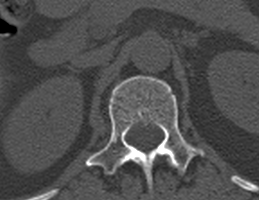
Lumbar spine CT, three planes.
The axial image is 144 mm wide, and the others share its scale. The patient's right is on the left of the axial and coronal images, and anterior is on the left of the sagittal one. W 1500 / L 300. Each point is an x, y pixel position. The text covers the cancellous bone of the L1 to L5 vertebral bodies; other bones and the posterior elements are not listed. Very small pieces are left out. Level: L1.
Image 1, axial: L1 vertebral body at (143, 97).
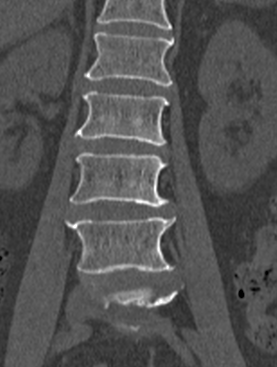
Image 2, coronal: L1 vertebral body at (119, 56); L2 vertebral body at (117, 116); L3 vertebral body at (110, 177); L4 vertebral body at (106, 243); L5 vertebral body at (126, 298).
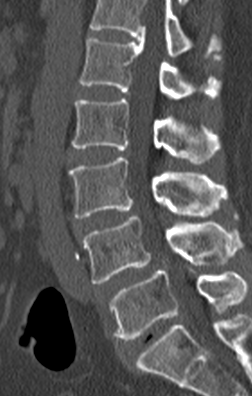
Image 3, sagittal: L1 vertebral body at (106, 61); L2 vertebral body at (97, 122); L3 vertebral body at (98, 187); L4 vertebral body at (111, 249); L5 vertebral body at (137, 306).
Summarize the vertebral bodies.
Trabecular attenuation: 150 HU at L1, 150 HU at L2, 140 HU at L3, 140 HU at L4 and 140 HU at L5. Lordosis from the top of L1 to the bottom of L5 measures about 40°. Heights of L3 within the cortex: about 27 mm anterior, 22 mm central, 26 mm posterior. Heights of L2 within the cortex: about 25 mm anterior, 22 mm central, 24 mm posterior.